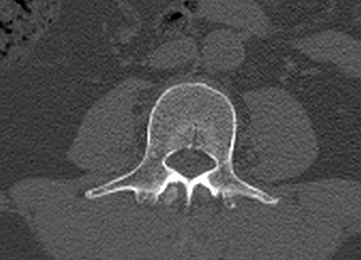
Lumbar spine CT, transverse slice.
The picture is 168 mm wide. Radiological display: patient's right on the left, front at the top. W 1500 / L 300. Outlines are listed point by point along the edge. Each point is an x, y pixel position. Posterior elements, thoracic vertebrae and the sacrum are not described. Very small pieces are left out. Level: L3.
The L3 body is at outline 186,84 203,84 232,106 234,137 225,161 193,143 164,158 149,155 153,110 167,92.
The L3 vertebral body is shown. Here it is about 39 mm across and 35 mm from front to back. Trabecular attenuation at L3 is about 180 HU.